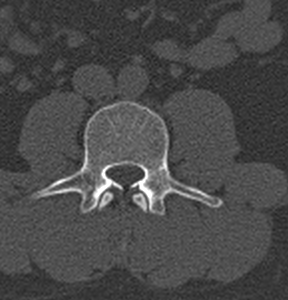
Lumbar spine CT, transverse slice.
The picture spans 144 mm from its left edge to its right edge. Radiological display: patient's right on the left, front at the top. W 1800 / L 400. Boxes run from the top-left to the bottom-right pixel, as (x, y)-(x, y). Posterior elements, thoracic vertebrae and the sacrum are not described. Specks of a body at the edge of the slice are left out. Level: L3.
The L3 vertebral body is at box (87, 103)-(165, 173).
Findings: The slice cuts through the L3 vertebral body. Here it is about 39 mm across and 35 mm from front to back. Trabecular attenuation at L3 is about 190 HU.